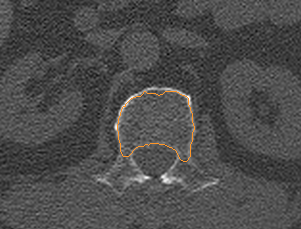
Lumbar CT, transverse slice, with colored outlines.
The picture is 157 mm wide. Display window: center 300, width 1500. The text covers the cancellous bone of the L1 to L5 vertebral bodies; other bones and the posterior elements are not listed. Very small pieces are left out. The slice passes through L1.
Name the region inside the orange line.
The L1 body. The cancellous bone of L1 measures about 70 HU.